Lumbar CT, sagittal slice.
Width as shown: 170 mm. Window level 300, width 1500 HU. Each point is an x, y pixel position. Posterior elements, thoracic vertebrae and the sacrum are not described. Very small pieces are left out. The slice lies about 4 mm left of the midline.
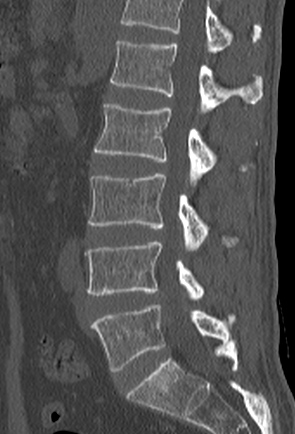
Lumbar vertebral bodies on this slice: L1, L2, L3, L4 and L5. The angle between the upper endplate of L1 and the lower endplate of L5 is about 35°. Heights of L3 within the cortex: about 28 mm anterior, 20 mm central, 28 mm posterior.
{"L1 vertebral body": "(138, 65)", "L2 vertebral body": "(129, 132)", "L3 vertebral body": "(116, 201)", "L4 vertebral body": "(111, 269)", "L5 vertebral body": "(124, 336)"}